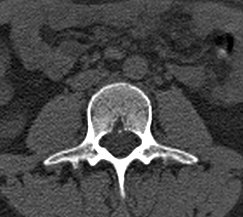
Lumbar CT, three planes.
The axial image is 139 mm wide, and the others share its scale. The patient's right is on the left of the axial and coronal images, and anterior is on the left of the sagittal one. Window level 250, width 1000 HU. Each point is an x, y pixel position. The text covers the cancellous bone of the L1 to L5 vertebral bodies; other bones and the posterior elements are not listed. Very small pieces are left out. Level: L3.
Image 1, axial: L3 body at (119, 101).
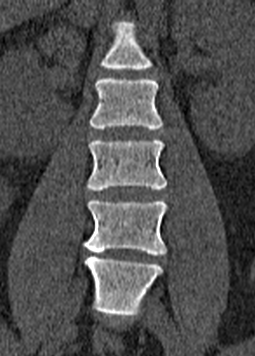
Image 2, coronal: L1 body at (124, 55); L2 body at (122, 102); L3 body at (115, 162); L4 body at (122, 224); L5 body at (120, 285).
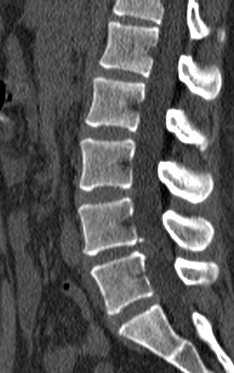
Image 3, sagittal: L1 body at (127, 46); L2 body at (111, 98); L3 body at (101, 167); L4 body at (102, 229); L5 body at (123, 281).
Summary: Trabecular attenuation: 250 HU at L1, 260 HU at L2, 240 HU at L3, 240 HU at L4 and 250 HU at L5. The angle between the upper endplate of L1 and the lower endplate of L5 is about 25°. Heights of L1 within the cortex: about 24 mm anterior, 24 mm central, 28 mm posterior. Heights of L2 within the cortex: about 26 mm anterior, 24 mm central, 26 mm posterior.